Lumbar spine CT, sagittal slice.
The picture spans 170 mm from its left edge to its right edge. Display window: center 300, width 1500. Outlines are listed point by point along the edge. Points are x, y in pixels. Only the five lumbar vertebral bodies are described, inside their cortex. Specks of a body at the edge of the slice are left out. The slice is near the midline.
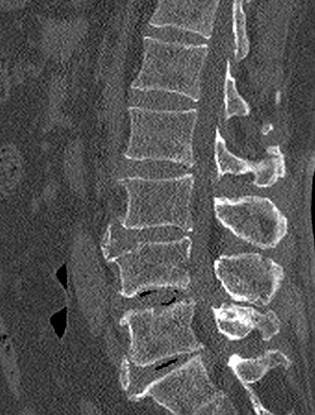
The slice shows the L1, L2, L3, L4 and L5 vertebral bodies. Trabecular attenuation: 100 HU at L1, 110 HU at L2, 80 HU at L3, 100 HU at L4 and 120 HU at L5. Inside its endplates, L4 is about 24 mm high at the front, 21 mm centrally and 25 mm at the back.
L1 vertebral body: outline (147, 38) (168, 44) (205, 48) (198, 71) (198, 95) (195, 98) (175, 90) (140, 89) (133, 86) (146, 63).
L2 vertebral body: outline (132, 110) (193, 112) (189, 163) (129, 156) (134, 138).
The L3 vertebral body is at outline (134, 177) (190, 177) (187, 201) (190, 229) (174, 224) (126, 227) (124, 222) (129, 213) (129, 192) (122, 179).
L4 vertebral body: outline (186, 239) (189, 242) (187, 258) (181, 267) (189, 280) (184, 287) (148, 282) (133, 294) (124, 294) (122, 270) (114, 253) (115, 246) (121, 253) (130, 253) (141, 244).
Position of the L5 vertebral body: outline (184, 303) (192, 303) (189, 330) (197, 348) (138, 364) (133, 359) (133, 333) (127, 315) (133, 311) (169, 311).